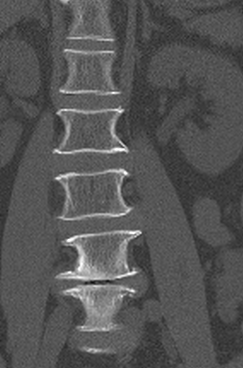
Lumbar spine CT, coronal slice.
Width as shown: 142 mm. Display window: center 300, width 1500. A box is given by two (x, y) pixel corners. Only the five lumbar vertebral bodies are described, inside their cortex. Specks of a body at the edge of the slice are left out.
The slice shows the L1, L2, L3, L4 and L5 vertebral bodies. The cancellous bone measures about 70 HU at L1, 70 HU at L2, 80 HU at L3 and 150 HU at L4.
Position of the L1 vertebral body: box (63, 51)-(115, 94).
L2 vertebral body: box (59, 111)-(124, 152).
L3 vertebral body: box (60, 170)-(127, 219).
Position of the L4 vertebral body: box (73, 232)-(132, 278).
L5 vertebral body, in 2 parts: box (67, 287)-(131, 311); box (87, 326)-(104, 329).